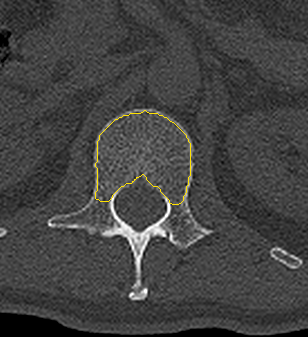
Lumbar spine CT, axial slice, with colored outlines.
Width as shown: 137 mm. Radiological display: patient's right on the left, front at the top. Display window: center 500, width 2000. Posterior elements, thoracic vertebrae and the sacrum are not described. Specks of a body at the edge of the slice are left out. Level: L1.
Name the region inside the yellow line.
The cancellous bone of the L1 vertebral body.